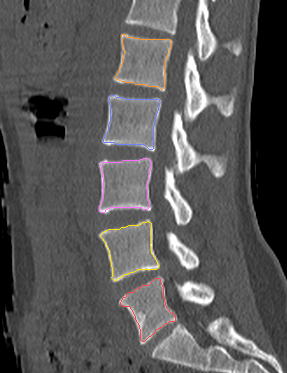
CT of the lumbar spine, sagittal slice, with colored outlines.
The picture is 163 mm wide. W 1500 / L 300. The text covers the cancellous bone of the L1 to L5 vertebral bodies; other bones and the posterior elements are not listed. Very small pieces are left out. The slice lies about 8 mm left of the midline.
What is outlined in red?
The cancellous bone of the body of L5. The cancellous bone of L5 measures about 320 HU.
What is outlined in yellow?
The body of L4.
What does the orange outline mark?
The cancellous bone of the body of L1.
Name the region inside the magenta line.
The cancellous bone of the body of L3. The cancellous bone of L3 measures about 290 HU.
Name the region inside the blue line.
The body of L2. Mean attenuation inside L2: about 290 HU.